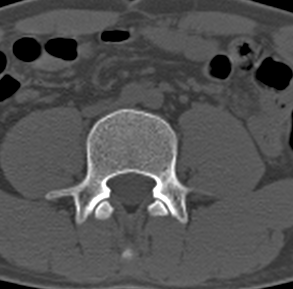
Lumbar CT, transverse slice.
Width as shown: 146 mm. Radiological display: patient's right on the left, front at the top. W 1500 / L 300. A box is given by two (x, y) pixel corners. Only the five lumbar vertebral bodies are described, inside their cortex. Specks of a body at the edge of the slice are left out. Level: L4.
The body of L4 is at box (89, 111)-(174, 180).
The slice cuts through the L4 vertebral body. It measures about 42 mm across and 34 mm from front to back on this slice. The cancellous bone of L4 measures about 220 HU.